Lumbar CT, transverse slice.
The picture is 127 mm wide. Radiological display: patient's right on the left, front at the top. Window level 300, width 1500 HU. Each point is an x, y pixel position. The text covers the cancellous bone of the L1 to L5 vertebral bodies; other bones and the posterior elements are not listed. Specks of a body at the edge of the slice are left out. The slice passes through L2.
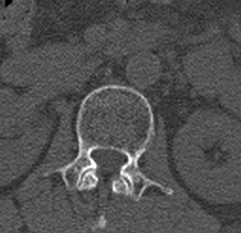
Findings: The L2 vertebral body is shown. It measures about 38 mm across and 37 mm from front to back on this slice. The cancellous bone of L2 measures about 50 HU.
Position of the body of L2: (116, 117).